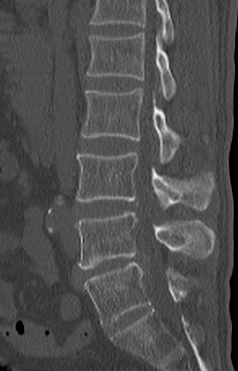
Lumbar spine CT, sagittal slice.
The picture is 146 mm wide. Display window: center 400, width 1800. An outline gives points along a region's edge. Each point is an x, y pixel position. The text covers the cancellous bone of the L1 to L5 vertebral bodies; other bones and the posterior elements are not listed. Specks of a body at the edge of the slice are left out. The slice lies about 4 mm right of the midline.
Lumbar vertebral bodies on this slice: L1, L2, L3, L4 and L5. Trabecular attenuation: 120 HU at L1, 130 HU at L2, 100 HU at L3, 120 HU at L4 and 110 HU at L5. Inside its endplates, L3 is about 27 mm high at the front, 24 mm centrally and 26 mm at the back.
The body of L1 is at outline (139, 36) (142, 36) (141, 78) (125, 75) (89, 75) (94, 60) (92, 37) (126, 39).
Position of the body of L2: outline (136, 91) (140, 91) (136, 116) (137, 138) (130, 135) (85, 136) (83, 134) (90, 112) (88, 93) (100, 96) (130, 96).
Body of L3: outline (81, 154) (98, 158) (135, 155) (135, 167) (130, 177) (133, 197) (79, 200) (82, 178) (82, 165) (79, 158).
Body of L4: outline (128, 212) (133, 215) (133, 226) (124, 235) (124, 240) (133, 245) (133, 254) (98, 258) (83, 268) (81, 223) (117, 219).
Position of the body of L5: outline (133, 265) (141, 273) (140, 285) (149, 305) (125, 310) (104, 324) (86, 283).